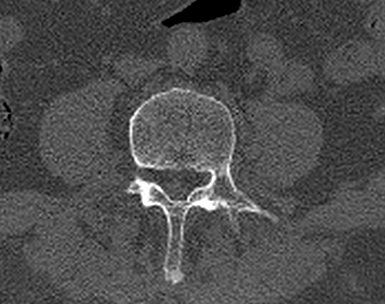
CT of the lumbar spine, axial slice.
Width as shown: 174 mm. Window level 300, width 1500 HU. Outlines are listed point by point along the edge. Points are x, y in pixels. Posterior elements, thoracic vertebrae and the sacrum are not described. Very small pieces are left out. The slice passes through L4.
Position of the body of L4: outline 172,90 193,92 227,110 234,140 223,174 191,165 162,168 137,159 132,145 135,116 154,97.
The L4 vertebral body is shown. Cross-sectional area of the cancellous bone of L4: about 13.4 cm².